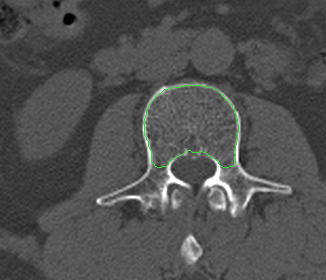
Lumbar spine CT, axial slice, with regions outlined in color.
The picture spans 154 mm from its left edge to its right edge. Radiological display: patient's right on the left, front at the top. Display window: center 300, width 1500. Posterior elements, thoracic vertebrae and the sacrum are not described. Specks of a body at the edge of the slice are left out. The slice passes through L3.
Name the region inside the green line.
The cancellous bone of the L3 vertebral body.